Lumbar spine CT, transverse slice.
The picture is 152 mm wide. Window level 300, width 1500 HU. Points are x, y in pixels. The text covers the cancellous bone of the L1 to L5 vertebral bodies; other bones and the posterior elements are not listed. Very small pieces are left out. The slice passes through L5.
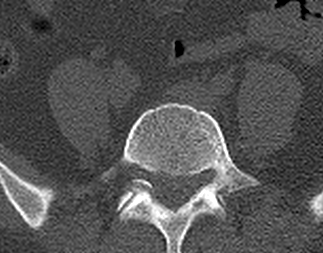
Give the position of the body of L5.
(175, 139).
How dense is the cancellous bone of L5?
Trabecular attenuation at L5 is about 280 HU.